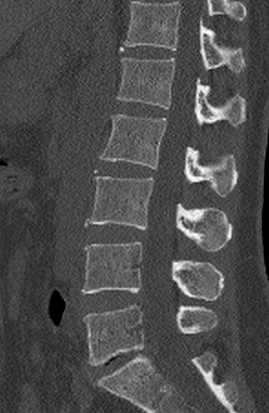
CT of the lumbar spine, sagittal slice.
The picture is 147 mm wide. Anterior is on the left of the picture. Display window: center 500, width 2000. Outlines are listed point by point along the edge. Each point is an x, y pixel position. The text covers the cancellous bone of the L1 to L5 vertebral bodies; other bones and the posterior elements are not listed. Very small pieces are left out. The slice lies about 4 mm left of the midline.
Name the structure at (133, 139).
The L2 body.
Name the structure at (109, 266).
The L4 body.
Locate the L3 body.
Outline 99,178 151,181 148,199 144,203 145,226 125,222 89,222 96,210.
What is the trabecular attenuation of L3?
Trabecular attenuation at L3 is about 230 HU.